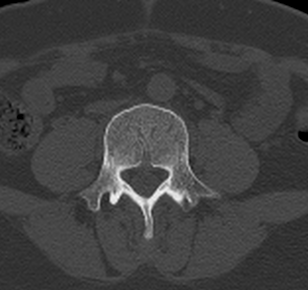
Lumbar spine CT, axial slice.
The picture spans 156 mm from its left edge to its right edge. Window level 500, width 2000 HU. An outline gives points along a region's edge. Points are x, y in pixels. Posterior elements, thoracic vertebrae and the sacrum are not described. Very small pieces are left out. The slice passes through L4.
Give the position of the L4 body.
Outline (141, 105) (171, 111) (181, 120) (187, 135) (184, 172) (154, 166) (145, 155) (136, 166) (107, 168) (109, 124).
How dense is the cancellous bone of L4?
The cancellous bone of L4 measures about 240 HU.